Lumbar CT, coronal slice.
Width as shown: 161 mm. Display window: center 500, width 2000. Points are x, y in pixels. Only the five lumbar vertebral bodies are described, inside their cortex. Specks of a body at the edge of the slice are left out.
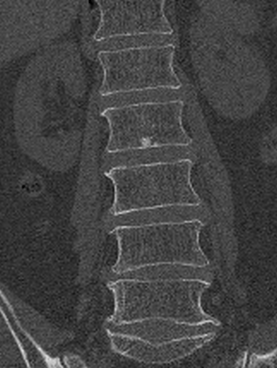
{"L1 vertebral body": "(131, 69)", "L2 vertebral body": "(160, 122)", "L3 vertebral body": "(146, 186)", "L4 vertebral body": "(160, 242)", "L5 vertebral body": "(174, 299)"}
The slice cuts through L1, L2, L3, L4 and L5. The cancellous bone measures about 60 HU at L1, 60 HU at L2, 50 HU at L3, 30 HU at L4 and 60 HU at L5.